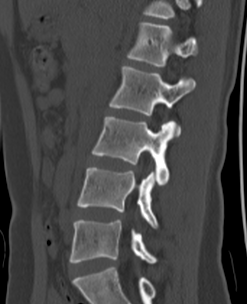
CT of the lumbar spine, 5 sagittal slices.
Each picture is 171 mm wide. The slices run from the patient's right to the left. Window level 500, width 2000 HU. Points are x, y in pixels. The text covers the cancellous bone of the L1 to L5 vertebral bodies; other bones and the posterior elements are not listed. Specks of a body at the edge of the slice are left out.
Image 1, 12 mm right of the midline: L1 body at (151, 48); L2 body at (141, 89); L3 body at (124, 139); L4 body at (102, 188); L5 body at (92, 240).
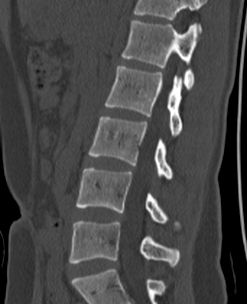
Image 2, 6 mm right of the midline: L1 body at (150, 42); L2 body at (137, 90); L3 body at (117, 138); L4 body at (98, 188); L5 body at (91, 240).
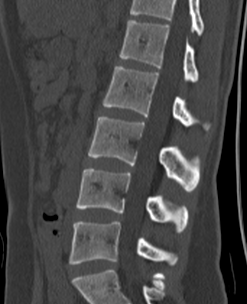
Image 3, near the midline: L1 body at (144, 42); L2 body at (129, 87); L3 body at (112, 135); L4 body at (104, 189); L5 body at (91, 240).
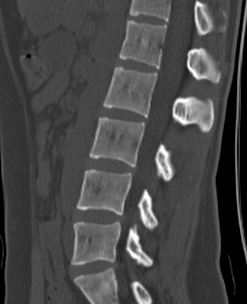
Image 4, 6 mm left of the midline: L1 body at (143, 40); L2 body at (129, 90); L3 body at (116, 139); L4 body at (106, 190); L5 body at (93, 241).
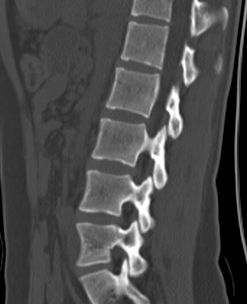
Image 5, 12 mm left of the midline: L1 body at (145, 43); L2 body at (134, 91); L3 body at (120, 141); L4 body at (106, 191); L5 body at (98, 238).
Trabecular attenuation: 260 HU at L1, 260 HU at L2, 270 HU at L3, 260 HU at L4 and 260 HU at L5. The angle between the upper endplate of L1 and the lower endplate of L5 is about 10°. Heights of L1 within the cortex: about 25 mm anterior, 25 mm central, 28 mm posterior. Inside its endplates, L4 is about 26 mm high at the front, 23 mm centrally and 27 mm at the back.